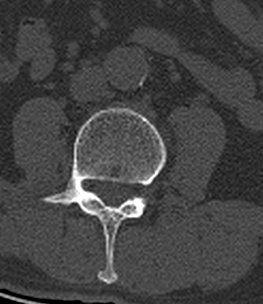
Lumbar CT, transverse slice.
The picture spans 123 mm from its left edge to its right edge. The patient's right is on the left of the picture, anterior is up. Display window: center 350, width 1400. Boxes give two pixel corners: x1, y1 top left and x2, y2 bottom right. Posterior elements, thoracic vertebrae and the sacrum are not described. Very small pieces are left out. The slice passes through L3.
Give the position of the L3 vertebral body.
Box x1=76 y1=110 x2=163 y2=181.
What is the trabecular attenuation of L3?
The cancellous bone of L3 measures about 120 HU.